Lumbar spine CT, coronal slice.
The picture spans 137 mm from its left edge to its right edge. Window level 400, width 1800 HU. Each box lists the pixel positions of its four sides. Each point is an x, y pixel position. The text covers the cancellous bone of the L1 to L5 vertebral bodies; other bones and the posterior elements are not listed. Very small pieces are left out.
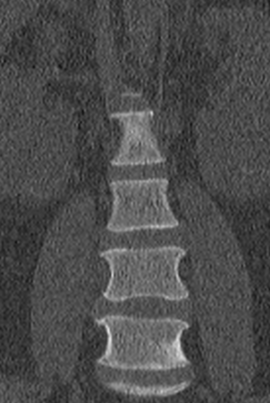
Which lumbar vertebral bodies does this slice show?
L2, L3, L4 and L5.
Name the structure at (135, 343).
The L5 body.
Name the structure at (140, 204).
The L3 body.
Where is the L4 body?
Box left=104, top=247, right=186, bottom=300.
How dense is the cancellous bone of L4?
Trabecular attenuation at L4 is about 220 HU.